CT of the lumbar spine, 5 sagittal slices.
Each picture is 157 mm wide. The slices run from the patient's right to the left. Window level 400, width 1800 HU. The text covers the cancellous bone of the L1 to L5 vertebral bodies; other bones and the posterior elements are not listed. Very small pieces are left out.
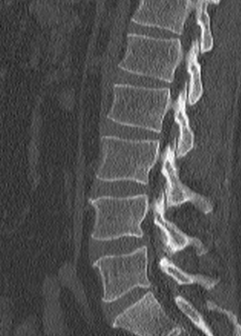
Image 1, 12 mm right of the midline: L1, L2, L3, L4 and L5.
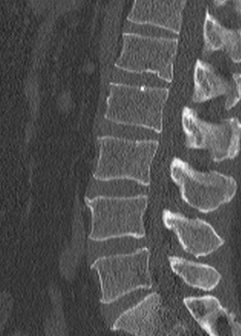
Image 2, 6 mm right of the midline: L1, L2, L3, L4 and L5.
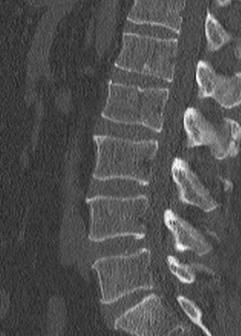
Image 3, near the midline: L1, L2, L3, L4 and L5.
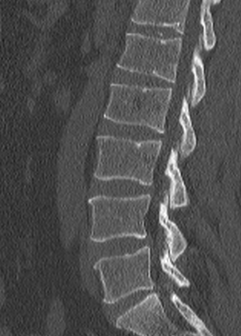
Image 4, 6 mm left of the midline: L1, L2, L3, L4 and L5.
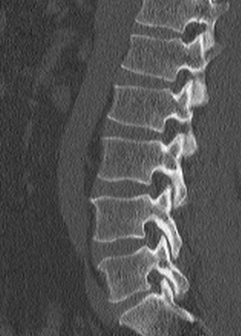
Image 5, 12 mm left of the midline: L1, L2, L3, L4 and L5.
The cancellous bone measures about 140 HU at L1, 130 HU at L2, 130 HU at L3, 150 HU at L4 and 160 HU at L5. Lordosis from the top of L1 to the bottom of L5 measures about 25°. Inside its endplates, L5 is about 29 mm high at the front, 23 mm centrally and 26 mm at the back. Inside its endplates, L1 is about 24 mm high at the front, 23 mm centrally and 26 mm at the back.